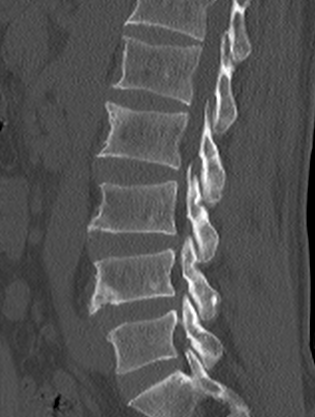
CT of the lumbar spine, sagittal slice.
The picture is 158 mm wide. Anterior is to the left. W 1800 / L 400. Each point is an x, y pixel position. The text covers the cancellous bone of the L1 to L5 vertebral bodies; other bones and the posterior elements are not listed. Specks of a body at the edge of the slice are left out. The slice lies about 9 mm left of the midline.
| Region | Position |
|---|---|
| L1 vertebral body | (166, 70) |
| L2 vertebral body | (148, 136) |
| L3 vertebral body | (126, 208) |
| L4 vertebral body | (120, 278) |
| L5 vertebral body | (137, 343) |
The slice shows the L1, L2, L3, L4 and L5 vertebral bodies. The cancellous bone measures about 120 HU at L1, 140 HU at L2, 140 HU at L3, 160 HU at L4 and 160 HU at L5.